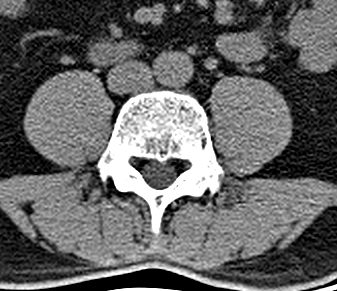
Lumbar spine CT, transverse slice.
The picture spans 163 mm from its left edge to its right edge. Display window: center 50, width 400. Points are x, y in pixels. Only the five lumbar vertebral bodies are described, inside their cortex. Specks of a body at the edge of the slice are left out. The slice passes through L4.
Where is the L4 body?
(160, 125).
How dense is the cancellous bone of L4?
Mean attenuation inside L4: about 190 HU.